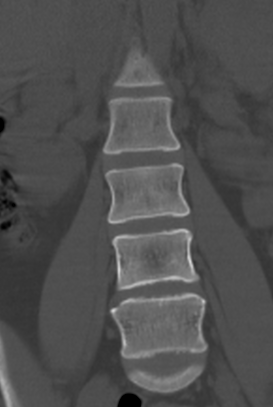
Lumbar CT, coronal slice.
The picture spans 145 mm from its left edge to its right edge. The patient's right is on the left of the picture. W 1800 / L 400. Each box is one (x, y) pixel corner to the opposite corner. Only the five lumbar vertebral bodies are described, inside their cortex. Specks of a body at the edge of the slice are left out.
The body of L1 is at box (120, 63) to (157, 84).
Position of the body of L2: box (107, 99) to (177, 154).
The body of L3 is at box (108, 167) to (187, 221).
Body of L4: box (116, 231) to (195, 287).
Body of L5: box (115, 296) to (203, 355).
The slice shows the L1, L2, L3, L4 and L5 vertebral bodies.